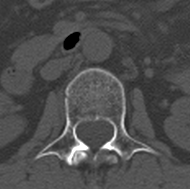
CT of the lumbar spine, three planes.
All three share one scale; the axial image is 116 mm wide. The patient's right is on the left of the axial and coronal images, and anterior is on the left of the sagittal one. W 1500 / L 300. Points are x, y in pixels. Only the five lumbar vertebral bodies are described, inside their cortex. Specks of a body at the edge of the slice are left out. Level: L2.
Image 1, axial: L2 body at (93, 94).
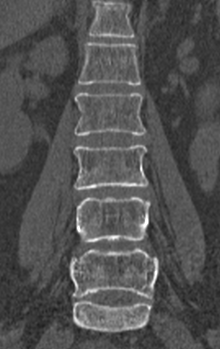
Image 2, coronal: L1 body at (106, 63); L2 body at (98, 113); L3 body at (119, 165); L4 body at (99, 219); L5 body at (134, 270).
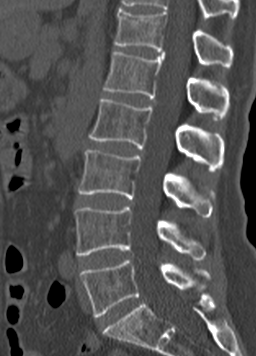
Image 3, sagittal: L1 body at (128, 73); L2 body at (116, 121); L3 body at (102, 172); L4 body at (96, 229); L5 body at (106, 286).
The cancellous bone measures about 110 HU at L1, 80 HU at L2, 100 HU at L3, 100 HU at L4 and 100 HU at L5. The angle between the upper endplate of L1 and the lower endplate of L5 is about 35°. Inside its endplates, L4 is about 27 mm high at the front, 19 mm centrally and 21 mm at the back. Heights of L3 within the cortex: about 26 mm anterior, 20 mm central, 22 mm posterior.